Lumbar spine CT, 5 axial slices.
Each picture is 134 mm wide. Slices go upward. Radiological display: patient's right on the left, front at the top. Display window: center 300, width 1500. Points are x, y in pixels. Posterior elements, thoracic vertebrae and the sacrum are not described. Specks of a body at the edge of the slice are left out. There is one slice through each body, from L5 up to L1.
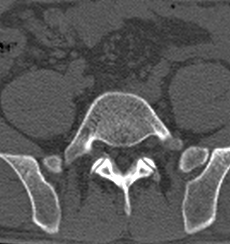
Image 1, axial: body of L5 at (120, 119).
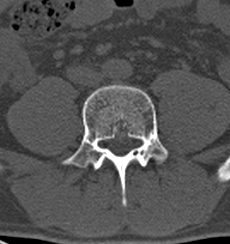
Image 2, axial: body of L4 at (112, 108).
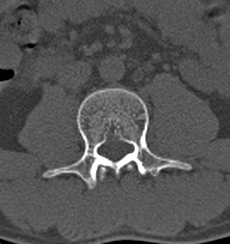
Image 3, axial: body of L3 at (116, 111).
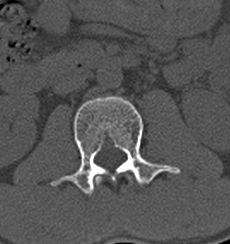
Image 4, axial: body of L2 at (113, 118).
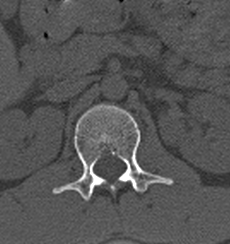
Image 5, axial: body of L1 at (103, 128).
Trabecular attenuation: 200 HU at L1, 200 HU at L2, 190 HU at L3, 190 HU at L4 and 210 HU at L5.